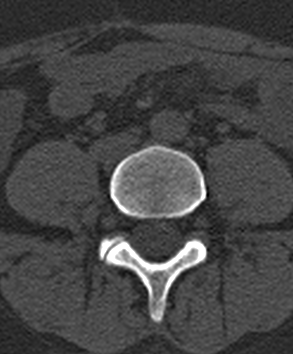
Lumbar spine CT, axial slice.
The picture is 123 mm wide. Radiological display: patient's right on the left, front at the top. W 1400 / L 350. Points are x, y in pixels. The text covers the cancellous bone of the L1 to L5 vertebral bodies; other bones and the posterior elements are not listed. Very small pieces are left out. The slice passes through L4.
- The L4 vertebral body is shown.
- The cancellous bone of L4 covers about 8.1 cm² here.
- The cancellous bone of L4 measures about 240 HU.
L4 body: (156, 181).